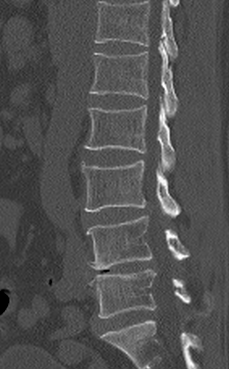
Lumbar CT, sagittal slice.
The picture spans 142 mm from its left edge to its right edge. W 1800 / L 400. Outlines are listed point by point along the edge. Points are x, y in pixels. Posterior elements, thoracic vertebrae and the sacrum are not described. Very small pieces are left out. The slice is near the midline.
- The slice shows the L1, L2, L3, L4 and L5 vertebral bodies.
- Trabecular attenuation: 110 HU at L1, 120 HU at L2, 120 HU at L3, 130 HU at L4 and 150 HU at L5.
L1 vertebral body: outline 142,53 147,54 146,68 143,72 145,97 119,92 100,94 92,92 98,73 96,55 133,56.
Position of the L2 vertebral body: outline 141,108 145,109 142,127 144,151 125,147 97,149 87,147 94,129 90,110 132,111.
Position of the L3 vertebral body: outline 140,163 142,205 107,205 87,210 89,183 85,166 113,169.
L4 vertebral body: outline 141,218 148,219 142,237 149,257 116,260 103,267 94,267 97,262 97,252 95,239 89,230 97,226 118,226.
L5 vertebral body: outline 146,271 153,273 149,287 152,309 128,309 100,316 102,301 93,285 99,276 137,275.